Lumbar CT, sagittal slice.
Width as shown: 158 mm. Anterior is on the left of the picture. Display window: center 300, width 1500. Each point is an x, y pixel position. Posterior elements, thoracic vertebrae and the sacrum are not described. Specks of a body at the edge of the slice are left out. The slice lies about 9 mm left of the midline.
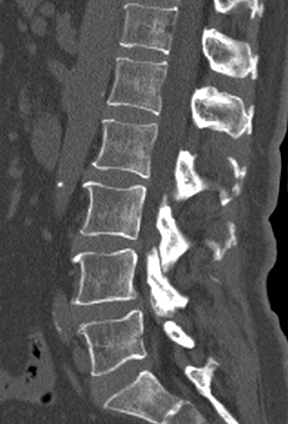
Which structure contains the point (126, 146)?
The L2 body.
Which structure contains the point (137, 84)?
The L1 body.
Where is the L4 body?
(105, 276).
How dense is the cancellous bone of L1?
Trabecular attenuation at L1 is about 180 HU.